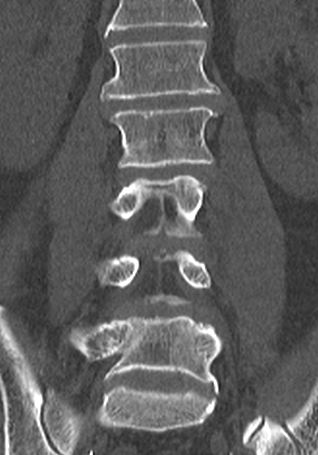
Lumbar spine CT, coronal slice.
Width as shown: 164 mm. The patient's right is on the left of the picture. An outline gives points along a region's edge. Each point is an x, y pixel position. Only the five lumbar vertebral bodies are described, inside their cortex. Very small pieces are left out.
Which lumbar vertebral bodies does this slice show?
L1, L2, L3, L4 and L5.
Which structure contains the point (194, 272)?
The L4 body.
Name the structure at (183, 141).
The L2 body.
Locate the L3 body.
Outline (132, 189) (139, 189) (139, 197) (137, 199) (136, 205) (132, 208) (128, 208) (125, 206) (122, 198) (127, 191); outline (182, 178) (191, 180) (197, 186) (199, 193) (199, 202) (190, 213) (184, 213) (181, 210) (175, 196) (168, 191) (156, 191) (139, 187) (141, 183) (173, 183).